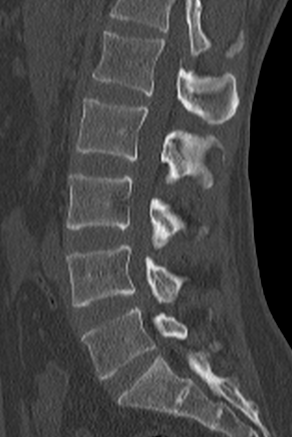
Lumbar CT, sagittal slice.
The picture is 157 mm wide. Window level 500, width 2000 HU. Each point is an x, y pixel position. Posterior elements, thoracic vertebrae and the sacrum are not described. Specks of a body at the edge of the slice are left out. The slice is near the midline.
The slice cuts through L1, L2, L3, L4 and L5. Trabecular attenuation: 130 HU at L1, 180 HU at L2, 170 HU at L3, 170 HU at L4 and 180 HU at L5. Lordosis from the top of L1 to the bottom of L5 measures about 35°.
The L1 vertebral body is at (125, 61).
Position of the L2 vertebral body: (105, 129).
The L3 vertebral body is at (93, 201).
L4 vertebral body: (93, 274).
The L5 vertebral body is at (118, 340).